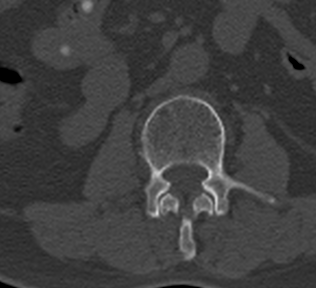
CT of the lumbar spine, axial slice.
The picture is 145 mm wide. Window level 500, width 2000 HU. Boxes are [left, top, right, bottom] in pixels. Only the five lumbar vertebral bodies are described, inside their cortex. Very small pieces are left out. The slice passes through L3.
The L3 vertebral body is shown. It measures about 35 mm across and 33 mm from front to back on this slice.
Position of the body of L3: box [145, 99, 222, 171].